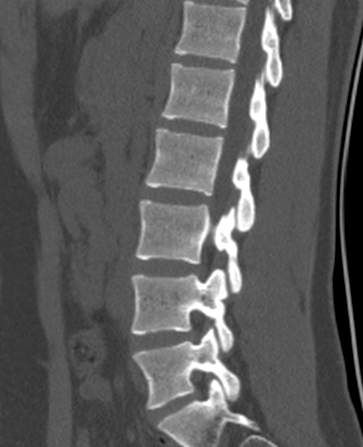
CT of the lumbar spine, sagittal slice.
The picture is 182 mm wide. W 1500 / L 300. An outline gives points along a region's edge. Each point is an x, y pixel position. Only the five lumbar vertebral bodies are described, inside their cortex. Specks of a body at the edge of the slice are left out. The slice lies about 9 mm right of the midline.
Lumbar vertebral bodies on this slice: L1, L2, L3, L4 and L5. Trabecular attenuation: 290 HU at L1, 290 HU at L2, 290 HU at L3, 280 HU at L4 and 300 HU at L5.
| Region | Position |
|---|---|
| body of L1 | outline (177, 65) (231, 71) (223, 125) (168, 114) |
| body of L2 | outline (161, 129) (219, 140) (209, 193) (149, 180) (159, 160) |
| body of L3 | outline (146, 200) (149, 204) (206, 208) (207, 224) (201, 237) (196, 263) (190, 259) (140, 254) (144, 232) (144, 207) (141, 203) |
| body of L4 | outline (137, 275) (196, 279) (197, 300) (186, 311) (186, 330) (135, 330) (139, 312) (139, 291) (135, 286) |
| body of L5 | outline (183, 343) (192, 347) (190, 352) (193, 360) (184, 376) (192, 390) (177, 394) (153, 407) (149, 404) (153, 396) (153, 383) (135, 357) (149, 349) (180, 347) |